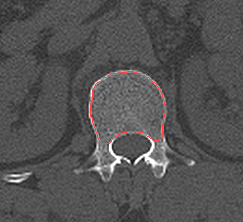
CT of the lumbar spine, transverse slice, with colored outlines.
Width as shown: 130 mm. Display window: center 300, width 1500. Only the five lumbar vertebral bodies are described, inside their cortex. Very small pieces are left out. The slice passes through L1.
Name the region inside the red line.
The body of L1. The cancellous bone of L1 measures about 170 HU.